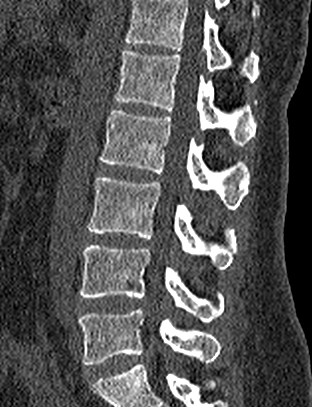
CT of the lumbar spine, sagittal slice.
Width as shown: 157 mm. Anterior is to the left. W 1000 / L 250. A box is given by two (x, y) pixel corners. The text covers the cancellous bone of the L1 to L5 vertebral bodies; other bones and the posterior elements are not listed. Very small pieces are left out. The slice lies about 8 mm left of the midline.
The slice shows the L1, L2, L3, L4 and L5 vertebral bodies. The cancellous bone measures about 240 HU at L1, 240 HU at L2, 240 HU at L3, 220 HU at L4 and 230 HU at L5.
{"L1 body": "box (118, 51)-(176, 109)", "L2 body": "box (103, 111)-(170, 170)", "L3 body": "box (91, 178)-(158, 238)", "L4 body": "box (83, 247)-(146, 297)", "L5 body": "box (81, 311)-(141, 365)"}